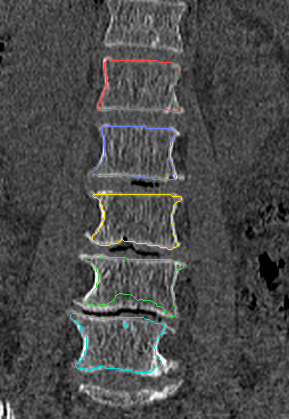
Lumbar spine CT, coronal slice, with colored outlines.
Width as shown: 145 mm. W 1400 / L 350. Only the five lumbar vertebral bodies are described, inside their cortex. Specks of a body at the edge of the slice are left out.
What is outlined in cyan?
The cancellous bone of the body of L5.
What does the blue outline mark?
The body of L2.
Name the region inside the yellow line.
The body of L3.
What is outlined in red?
The cancellous bone of the body of L1. The cancellous bone of L1 measures about 110 HU.
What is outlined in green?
The body of L4. The cancellous bone of L4 measures about 110 HU.